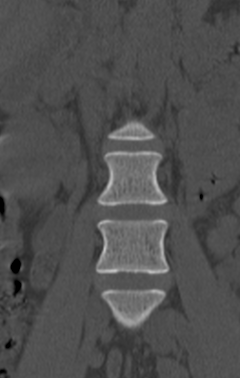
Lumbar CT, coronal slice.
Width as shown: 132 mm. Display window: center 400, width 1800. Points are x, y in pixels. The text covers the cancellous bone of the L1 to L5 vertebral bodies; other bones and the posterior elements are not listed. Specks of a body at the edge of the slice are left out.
L2 body: (129, 132).
Position of the L3 body: (133, 181).
L4 body: (136, 245).
L5 body: (131, 305).
- Lumbar vertebral bodies on this slice: L2, L3, L4 and L5.